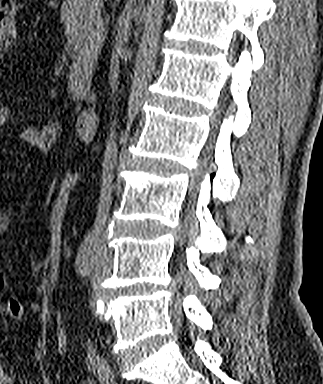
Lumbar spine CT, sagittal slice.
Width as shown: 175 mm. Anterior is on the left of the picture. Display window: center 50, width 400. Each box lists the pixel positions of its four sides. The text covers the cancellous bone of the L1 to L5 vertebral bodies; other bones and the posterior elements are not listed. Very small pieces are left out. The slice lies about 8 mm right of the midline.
Findings: The slice shows the L1, L2, L3, L4 and L5 vertebral bodies. The cancellous bone measures about 170 HU at L1, 160 HU at L2, 160 HU at L3, 160 HU at L4 and 180 HU at L5.
The L1 vertebral body is at box left=154, top=50, right=224, bottom=105.
The L2 vertebral body is at box left=135, top=109, right=206, bottom=166.
Position of the L3 vertebral body: box left=119, top=176, right=186, bottom=225.
The L4 vertebral body is at box left=106, top=237, right=171, bottom=286.
L5 vertebral body: box left=112, top=294, right=169, bottom=347.